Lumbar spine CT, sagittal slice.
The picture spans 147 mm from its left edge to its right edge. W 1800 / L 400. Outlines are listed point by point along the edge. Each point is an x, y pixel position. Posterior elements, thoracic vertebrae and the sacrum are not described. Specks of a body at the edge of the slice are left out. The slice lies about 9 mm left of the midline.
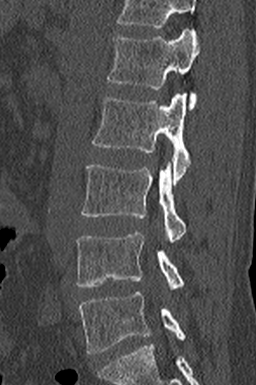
L1 body: outline 115,38 128,41 150,41 160,38 172,45 165,64 163,83 159,87 109,81 118,55.
L2 body: outline 106,99 121,104 158,104 165,113 152,151 95,144 104,122.
Position of the L3 body: outline 90,166 126,173 148,173 149,189 144,198 144,215 85,215 83,211 88,197.
L4 body: outline 137,232 143,236 137,260 140,276 102,276 93,280 93,285 80,287 80,238 129,239.
The L5 body is at outline 134,295 144,299 141,312 149,332 146,335 124,335 102,351 89,351 85,321 81,314 83,303 95,299 128,299.
- The slice cuts through L1, L2, L3, L4 and L5.
- Trabecular attenuation: 130 HU at L1, 140 HU at L2, 130 HU at L3, 140 HU at L4 and 140 HU at L5.